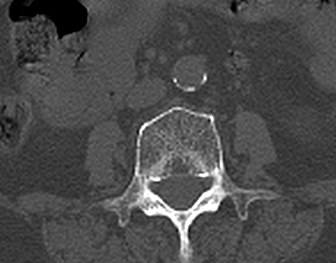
CT of the lumbar spine, axial slice.
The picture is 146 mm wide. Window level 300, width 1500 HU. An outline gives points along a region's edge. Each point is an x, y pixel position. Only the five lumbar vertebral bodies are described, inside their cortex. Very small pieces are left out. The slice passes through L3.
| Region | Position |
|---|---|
| L3 vertebral body | outline (174, 109) (212, 120) (218, 138) (220, 169) (196, 175) (190, 164) (177, 156) (172, 157) (167, 174) (141, 180) (139, 139) (142, 131) |
The slice cuts through the L3 vertebral body. Cross-sectional area of the cancellous bone of L3: about 7.8 cm².